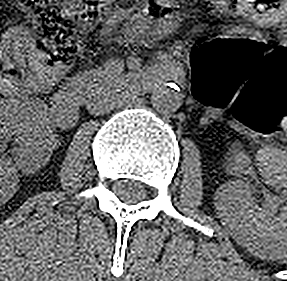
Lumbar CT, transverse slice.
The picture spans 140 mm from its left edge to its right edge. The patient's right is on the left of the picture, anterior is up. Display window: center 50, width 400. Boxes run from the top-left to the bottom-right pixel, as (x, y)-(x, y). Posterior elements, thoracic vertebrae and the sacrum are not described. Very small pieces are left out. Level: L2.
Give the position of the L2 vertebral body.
Box (98, 112)-(175, 184).
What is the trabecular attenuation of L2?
The cancellous bone of L2 measures about 210 HU.